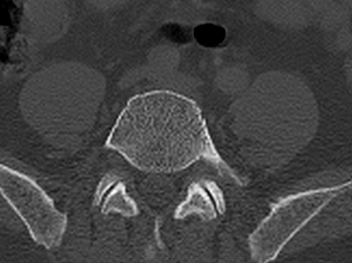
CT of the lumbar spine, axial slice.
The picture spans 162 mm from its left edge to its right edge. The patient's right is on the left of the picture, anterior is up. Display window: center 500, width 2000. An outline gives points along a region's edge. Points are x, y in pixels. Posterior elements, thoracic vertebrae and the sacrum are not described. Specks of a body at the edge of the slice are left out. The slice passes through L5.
Position of the L5 vertebral body: outline (152, 92) (192, 101) (214, 154) (200, 155) (177, 170) (147, 170) (111, 146) (109, 136) (130, 101).
- The slice cuts through the L5 vertebral body.
- Here it is about 48 mm across and 35 mm from front to back.
- The cancellous bone of L5 measures about 190 HU.